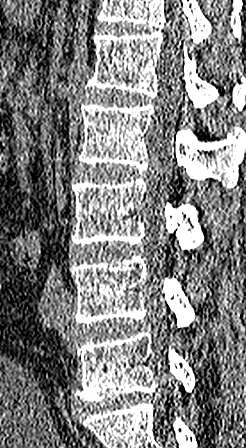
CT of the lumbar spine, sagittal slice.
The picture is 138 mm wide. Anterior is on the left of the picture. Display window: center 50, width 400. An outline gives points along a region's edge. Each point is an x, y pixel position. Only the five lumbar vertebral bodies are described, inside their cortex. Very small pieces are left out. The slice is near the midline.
Findings: The slice cuts through L1, L2, L3, L4 and L5. The cancellous bone measures about 140 HU at L1, 170 HU at L2, 110 HU at L3, 140 HU at L4 and 150 HU at L5. The angle from the top of L1 to the bottom of L5 measures less than 10°.
Position of the L1 body: outline (154, 35) (160, 36) (153, 65) (155, 92) (92, 83) (101, 57) (98, 37) (117, 40).
Position of the L2 body: outline (146, 105) (152, 111) (140, 136) (145, 166) (92, 158) (82, 160) (88, 138) (84, 106) (129, 113).
L3 body: outline (132, 183) (145, 185) (139, 204) (127, 210) (129, 219) (137, 217) (139, 221) (139, 238) (92, 237) (76, 243) (73, 239) (80, 226) (80, 201) (76, 187) (115, 187).
The L4 body is at outline (133, 260) (140, 260) (144, 267) (142, 278) (125, 289) (141, 293) (142, 313) (81, 321) (80, 287) (74, 270) (107, 263) (113, 267).
The L5 body is at outline (140, 335) (149, 336) (148, 355) (144, 363) (149, 370) (153, 388) (121, 388) (109, 392) (104, 390) (97, 392) (94, 399) (87, 399) (84, 396) (87, 390) (85, 365) (80, 349) (96, 344) (128, 342).